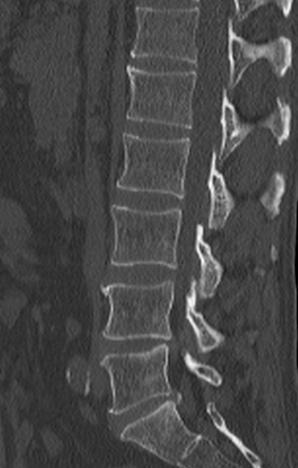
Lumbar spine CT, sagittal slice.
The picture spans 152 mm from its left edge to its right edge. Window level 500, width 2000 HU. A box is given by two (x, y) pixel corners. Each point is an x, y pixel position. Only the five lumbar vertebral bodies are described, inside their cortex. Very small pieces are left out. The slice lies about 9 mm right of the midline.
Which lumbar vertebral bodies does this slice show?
L1, L2, L3, L4 and L5.
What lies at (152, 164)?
The body of L2.
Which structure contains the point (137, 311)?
The body of L4.
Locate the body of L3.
Box (113, 207)-(178, 267).
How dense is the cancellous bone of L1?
The cancellous bone of L1 measures about 130 HU.